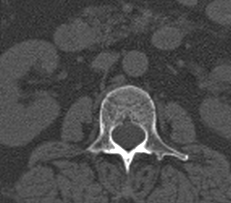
CT of the lumbar spine, three planes.
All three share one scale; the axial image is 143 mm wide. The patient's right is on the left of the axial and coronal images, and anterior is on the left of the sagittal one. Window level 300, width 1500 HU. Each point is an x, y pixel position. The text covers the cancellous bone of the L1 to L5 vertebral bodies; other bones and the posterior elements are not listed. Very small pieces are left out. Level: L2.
Image 1, axial: body of L2 at (129, 101).
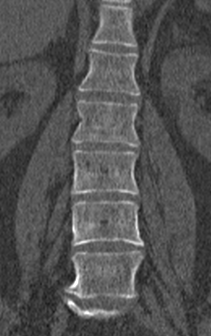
Image 2, coronal: body of L1 at (109, 72); body of L2 at (109, 122); body of L3 at (88, 164); body of L4 at (122, 226); body of L5 at (98, 273).
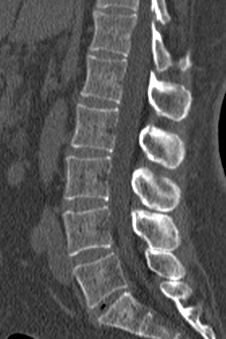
Image 3, sagittal: body of L1 at (104, 75); body of L2 at (91, 132); body of L3 at (82, 173); body of L4 at (81, 225); body of L5 at (98, 279).
- Trabecular attenuation: 150 HU at L1, 160 HU at L2, 160 HU at L3, 160 HU at L4 and 170 HU at L5.
- Lordosis from the top of L1 to the bottom of L5 measures about 35°.
- Inside its endplates, L2 is about 24 mm high at the front, 24 mm centrally and 25 mm at the back.
- Inside its endplates, L5 is about 26 mm high at the front, 20 mm centrally and 21 mm at the back.